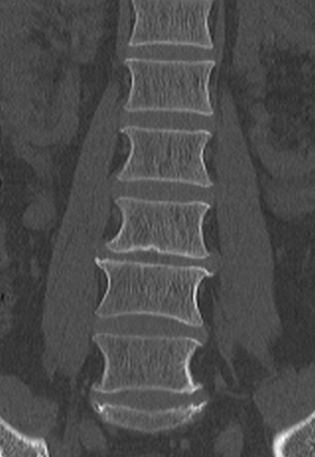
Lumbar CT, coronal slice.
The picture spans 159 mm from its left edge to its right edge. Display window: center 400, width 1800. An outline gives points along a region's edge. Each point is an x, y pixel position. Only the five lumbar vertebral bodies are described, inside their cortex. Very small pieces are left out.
L1 vertebral body: outline 130,59 211,63 205,86 210,112 129,110 134,89.
L2 vertebral body: outline 127,128 206,133 199,157 207,185 177,179 123,179 134,149.
L3 vertebral body: outline 119,199 206,205 199,223 205,254 199,258 175,255 155,247 114,251 111,245 121,236 126,221.
L4 vertebral body: outline 101,260 205,271 194,291 200,323 142,311 102,316 99,311 110,289 110,278.
Position of the L5 vertebral body: outline 104,334 195,341 186,359 192,389 97,389 104,384 108,371 107,357 96,340.
The slice cuts through L1, L2, L3, L4 and L5. The cancellous bone measures about 110 HU at L1, 110 HU at L2, 120 HU at L3, 100 HU at L4 and 100 HU at L5.